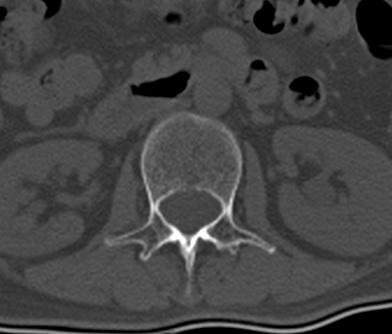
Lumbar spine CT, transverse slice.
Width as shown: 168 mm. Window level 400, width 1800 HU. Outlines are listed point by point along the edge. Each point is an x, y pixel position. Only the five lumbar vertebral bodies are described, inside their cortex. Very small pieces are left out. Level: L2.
Findings: The L2 vertebral body is shown. It measures about 40 mm across and 37 mm from front to back on this slice. The cancellous bone of L2 measures about 60 HU.
Body of L2: outline (178, 114) (222, 126) (232, 137) (239, 175) (227, 202) (197, 185) (153, 201) (143, 173) (145, 146).